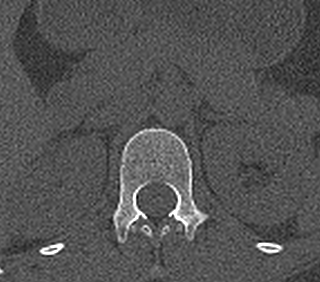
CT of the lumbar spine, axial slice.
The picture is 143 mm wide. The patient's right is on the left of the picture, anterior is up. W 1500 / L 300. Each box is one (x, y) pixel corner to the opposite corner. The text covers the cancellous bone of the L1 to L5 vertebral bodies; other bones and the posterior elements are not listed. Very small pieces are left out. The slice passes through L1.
Position of the body of L1: box (122, 131) to (190, 195).
The slice cuts through the L1 vertebral body. Cross-sectional area of the cancellous bone of L1: about 6.5 cm².